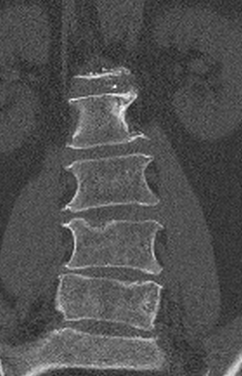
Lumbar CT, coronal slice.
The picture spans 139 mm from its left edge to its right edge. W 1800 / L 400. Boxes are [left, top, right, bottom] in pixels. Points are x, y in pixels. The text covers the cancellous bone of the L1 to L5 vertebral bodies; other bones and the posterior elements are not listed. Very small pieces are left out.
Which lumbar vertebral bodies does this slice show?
L2, L3, L4 and L5.
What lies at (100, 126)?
The body of L2.
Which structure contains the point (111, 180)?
The body of L3.
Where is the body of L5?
Box [61, 275, 158, 328].
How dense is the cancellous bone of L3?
Mean attenuation inside L3: about 130 HU.